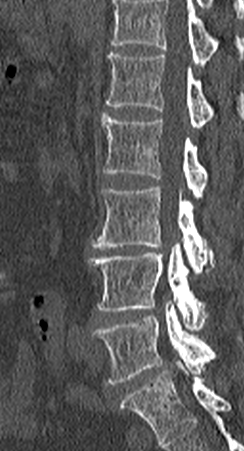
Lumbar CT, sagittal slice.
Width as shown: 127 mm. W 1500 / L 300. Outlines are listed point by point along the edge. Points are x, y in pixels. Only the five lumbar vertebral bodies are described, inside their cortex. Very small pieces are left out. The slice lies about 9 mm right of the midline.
The slice shows the L1, L2, L3, L4 and L5 vertebral bodies. The cancellous bone measures about 160 HU at L1, 160 HU at L2, 160 HU at L3, 150 HU at L4 and 150 HU at L5.
L1 vertebral body: outline 111,55 120,59 162,59 163,69 159,77 160,109 147,103 109,103 114,90 114,62.
L2 vertebral body: outline 104,120 118,124 161,123 155,146 158,176 136,172 105,172 111,156 111,129.
Position of the L3 vertebral body: outline 154,189 159,198 155,215 159,242 156,245 147,241 116,243 102,247 99,241 107,228 110,214 105,191 145,193.
The L4 vertebral body is at outline 140,256 156,256 159,259 159,273 151,290 151,306 134,304 118,310 103,310 101,304 107,295 107,277 101,262.
L5 vertebral body: outline 148,317 155,320 153,347 160,364 148,364 124,381 113,383 112,349 102,336 95,335 117,327 140,327.